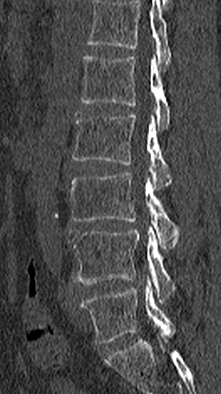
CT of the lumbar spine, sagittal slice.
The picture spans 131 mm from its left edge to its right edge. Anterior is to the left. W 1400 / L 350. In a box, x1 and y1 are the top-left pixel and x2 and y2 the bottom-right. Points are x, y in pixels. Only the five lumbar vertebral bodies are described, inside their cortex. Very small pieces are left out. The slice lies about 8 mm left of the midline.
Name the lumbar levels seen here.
L1, L2, L3, L4 and L5.
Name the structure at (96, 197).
The L3 body.
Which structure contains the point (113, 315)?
The L5 body.
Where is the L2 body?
Box x1=75 y1=114 x2=133 y2=163.
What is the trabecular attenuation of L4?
The cancellous bone of L4 measures about 90 HU.